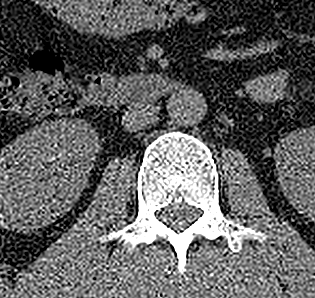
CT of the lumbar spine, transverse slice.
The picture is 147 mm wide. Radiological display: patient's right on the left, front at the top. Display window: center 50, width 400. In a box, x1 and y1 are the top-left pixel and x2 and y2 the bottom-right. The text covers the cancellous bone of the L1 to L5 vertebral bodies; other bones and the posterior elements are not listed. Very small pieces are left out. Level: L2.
The L2 vertebral body is shown. The cancellous bone of L2 covers about 9.9 cm² here. Trabecular attenuation at L2 is about 200 HU.
{"body of L2": "box x1=138 y1=134 x2=216 y2=210"}